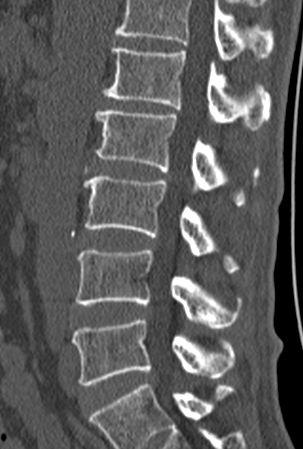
Lumbar CT, sagittal slice.
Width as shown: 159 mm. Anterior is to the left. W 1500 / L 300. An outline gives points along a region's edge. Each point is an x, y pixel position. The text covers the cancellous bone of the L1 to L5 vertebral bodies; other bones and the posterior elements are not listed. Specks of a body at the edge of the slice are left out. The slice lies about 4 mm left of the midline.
- The slice shows the L1, L2, L3, L4 and L5 vertebral bodies.
- Lordosis from the top of L1 to the bottom of L5 measures about 25°.
- Heights of L3 within the cortex: about 26 mm anterior, 22 mm central, 26 mm posterior.
The L1 vertebral body is at outline (118, 51) (137, 55) (182, 55) (182, 66) (176, 77) (178, 106) (168, 100) (111, 95) (110, 91) (119, 91).
L2 vertebral body: outline (102, 113) (172, 117) (171, 132) (163, 140) (165, 166) (148, 161) (102, 157) (100, 152) (106, 144) (108, 125) (108, 119) (102, 119).
The L3 vertebral body is at outline (99, 178) (142, 186) (163, 184) (161, 199) (150, 208) (156, 218) (154, 232) (120, 224) (90, 228) (87, 225).
The L4 vertebral body is at outline (86, 252) (96, 254) (141, 254) (147, 252) (150, 258) (142, 277) (146, 287) (146, 300) (139, 298) (98, 298) (80, 302) (79, 295) (83, 281) (81, 257).
L5 vertebral body: outline (136, 323) (144, 323) (144, 336) (138, 343) (144, 350) (148, 368) (116, 370) (82, 384) (83, 355) (76, 342) (77, 335) (90, 328) (120, 328).